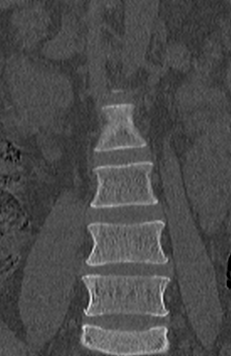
CT of the lumbar spine, coronal slice.
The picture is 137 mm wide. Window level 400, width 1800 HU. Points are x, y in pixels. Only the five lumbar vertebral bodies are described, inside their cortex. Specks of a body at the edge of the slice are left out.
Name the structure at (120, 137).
The L2 vertebral body.
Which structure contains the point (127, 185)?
The L3 vertebral body.
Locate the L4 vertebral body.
(113, 242).
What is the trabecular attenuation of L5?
Trabecular attenuation at L5 is about 170 HU.